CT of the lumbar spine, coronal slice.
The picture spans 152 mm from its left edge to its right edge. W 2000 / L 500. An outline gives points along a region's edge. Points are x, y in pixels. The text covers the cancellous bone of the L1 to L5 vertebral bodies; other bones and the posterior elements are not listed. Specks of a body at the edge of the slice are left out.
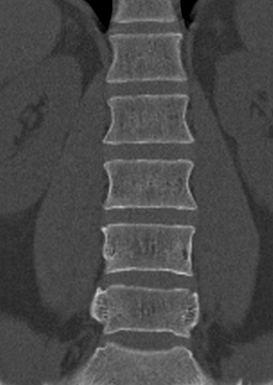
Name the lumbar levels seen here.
L1, L2, L3, L4 and L5.
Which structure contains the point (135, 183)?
The L3 vertebral body.
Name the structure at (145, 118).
The L2 vertebral body.
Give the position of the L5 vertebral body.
Outline 112,287 165,292 186,290 195,295 197,308 194,322 186,334 160,328 122,328 109,332 109,323 99,318 96,300 99,293.
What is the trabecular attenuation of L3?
Mean attenuation inside L3: about 180 HU.